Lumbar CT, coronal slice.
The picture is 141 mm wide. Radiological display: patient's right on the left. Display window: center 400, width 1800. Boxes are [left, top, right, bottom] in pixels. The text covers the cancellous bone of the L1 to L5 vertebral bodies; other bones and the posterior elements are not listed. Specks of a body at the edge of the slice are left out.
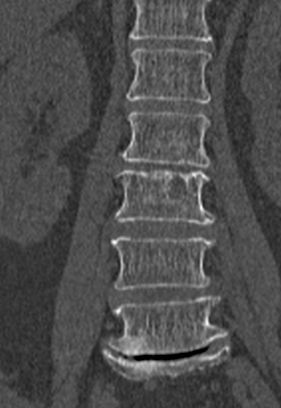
L1 body: box [129, 49, 208, 101].
L2 body: box [127, 115, 206, 165].
Position of the L3 body: box [119, 172, 206, 222].
The L4 body is at box [117, 240, 206, 288].
The L5 body is at box [115, 298, 218, 352].
Findings: The slice shows the L1, L2, L3, L4 and L5 vertebral bodies. The cancellous bone measures about 120 HU at L1, 120 HU at L2, 150 HU at L3, 120 HU at L4 and 150 HU at L5.